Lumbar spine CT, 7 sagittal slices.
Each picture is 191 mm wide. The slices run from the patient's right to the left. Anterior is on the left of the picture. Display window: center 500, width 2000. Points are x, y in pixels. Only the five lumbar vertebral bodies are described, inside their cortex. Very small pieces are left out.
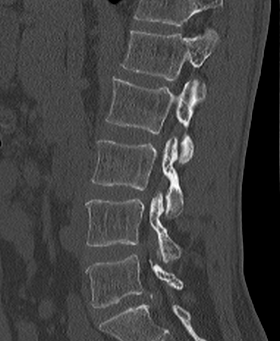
Image 1, 12 mm right of the midline: L1 body at (162, 55); L2 body at (135, 106); L3 body at (130, 165); L4 body at (110, 222); L5 body at (109, 281).
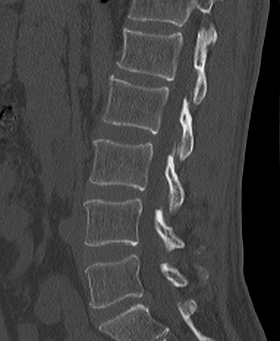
Image 2, 8 mm right of the midline: L1 body at (150, 54); L2 body at (137, 106); L3 body at (115, 164); L4 body at (107, 222); L5 body at (109, 282).
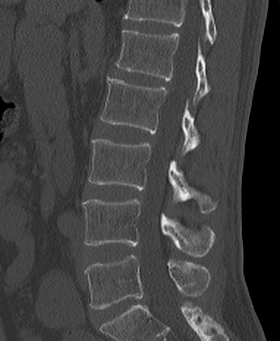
Image 3, 4 mm right of the midline: L1 body at (150, 54); L2 body at (126, 104); L3 body at (112, 163); L4 body at (106, 222); L5 body at (108, 282).
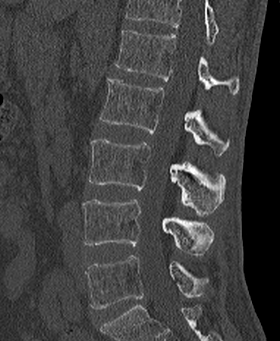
Image 4, near the midline: L1 body at (140, 53); L2 body at (125, 104); L3 body at (112, 163); L4 body at (106, 222); L5 body at (107, 282).
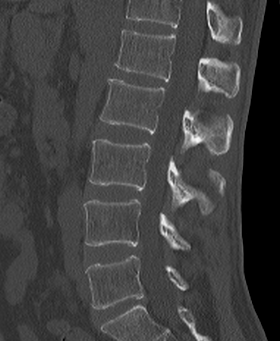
Image 5, 4 mm left of the midline: L1 body at (148, 54); L2 body at (128, 104); L3 body at (113, 163); L4 body at (106, 222); L5 body at (110, 282).
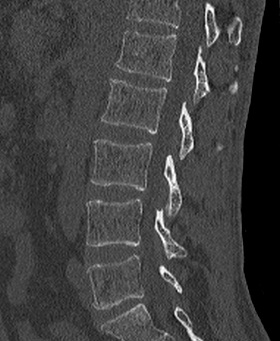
Image 6, 8 mm left of the midline: L1 body at (148, 54); L2 body at (135, 106); L3 body at (115, 163); L4 body at (107, 222); L5 body at (112, 282).
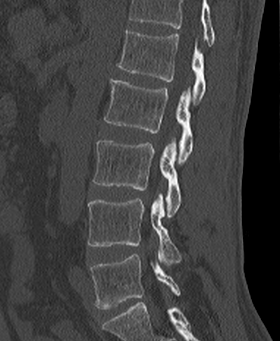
Image 7, 12 mm left of the midline: L1 body at (147, 54); L2 body at (131, 106); L3 body at (127, 165); L4 body at (111, 223); L5 body at (114, 282).
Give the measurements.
Summary: The cancellous bone measures about 110 HU at L1, 100 HU at L2, 110 HU at L3, 100 HU at L4 and 110 HU at L5. The angle between the upper endplate of L1 and the lower endplate of L5 is about 25°. Heights of L1 within the cortex: about 26 mm anterior, 24 mm central, 28 mm posterior. Heights of L5 within the cortex: about 29 mm anterior, 23 mm central, 28 mm posterior.